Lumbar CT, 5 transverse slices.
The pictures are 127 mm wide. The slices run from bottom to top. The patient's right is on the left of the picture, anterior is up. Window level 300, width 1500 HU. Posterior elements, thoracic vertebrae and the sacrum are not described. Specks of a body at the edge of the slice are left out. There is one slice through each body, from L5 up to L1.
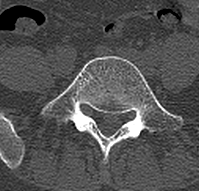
Image 1, axial: L5, about 200 HU.
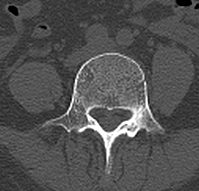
Image 2, axial: L4, about 160 HU.
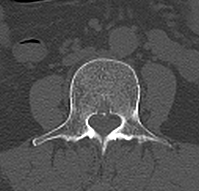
Image 3, axial: L3, about 150 HU.
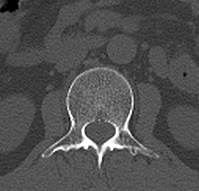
Image 4, axial: L2, about 150 HU.
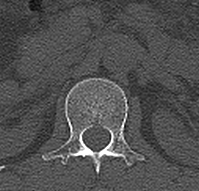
Image 5, axial: L1, about 180 HU.
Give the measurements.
The cancellous bone measures about 150 HU at L1, 140 HU at L2, 140 HU at L3, 150 HU at L4 and 160 HU at L5.